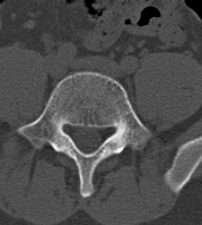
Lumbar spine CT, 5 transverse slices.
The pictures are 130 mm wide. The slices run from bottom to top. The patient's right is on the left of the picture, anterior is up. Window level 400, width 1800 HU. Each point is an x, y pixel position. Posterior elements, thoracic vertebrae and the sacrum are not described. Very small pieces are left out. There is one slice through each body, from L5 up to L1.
Image 1, axial: L5 body at (90, 99).
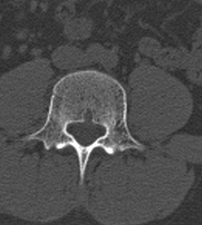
Image 2, axial: L4 body at (82, 91).
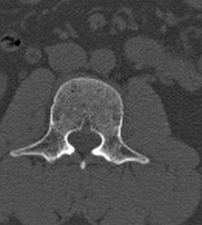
Image 3, axial: L3 body at (80, 100).
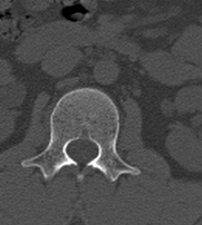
Image 4, axial: L2 body at (88, 110).
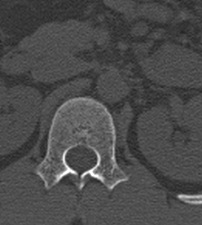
Image 5, axial: L1 body at (80, 120).
Trabecular attenuation: 200 HU at L1, 190 HU at L2, 190 HU at L3, 190 HU at L4 and 180 HU at L5.